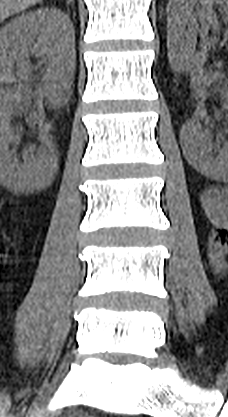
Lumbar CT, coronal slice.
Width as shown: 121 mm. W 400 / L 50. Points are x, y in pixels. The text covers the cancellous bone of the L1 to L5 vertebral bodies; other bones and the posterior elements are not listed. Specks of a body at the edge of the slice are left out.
{"body of L1": "(125, 75)", "body of L2": "(114, 138)", "body of L3": "(135, 201)", "body of L4": "(109, 267)", "body of L5": "(99, 331)"}
The slice cuts through L1, L2, L3, L4 and L5. Mean attenuation inside L1: about 220 HU.